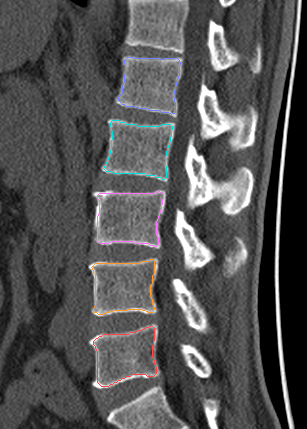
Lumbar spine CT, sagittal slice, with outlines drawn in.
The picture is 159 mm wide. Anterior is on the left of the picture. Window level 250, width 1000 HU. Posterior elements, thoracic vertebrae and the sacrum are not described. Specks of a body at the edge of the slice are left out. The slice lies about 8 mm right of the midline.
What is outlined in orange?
The L4 body. Trabecular attenuation at L4 is about 170 HU.
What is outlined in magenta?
The L3 body.
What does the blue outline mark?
The cancellous bone of the L1 body.
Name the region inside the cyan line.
The cancellous bone of the L2 body.
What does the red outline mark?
The L5 body. Mean attenuation inside L5: about 150 HU.